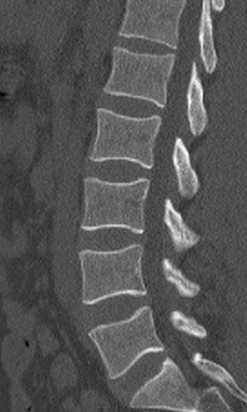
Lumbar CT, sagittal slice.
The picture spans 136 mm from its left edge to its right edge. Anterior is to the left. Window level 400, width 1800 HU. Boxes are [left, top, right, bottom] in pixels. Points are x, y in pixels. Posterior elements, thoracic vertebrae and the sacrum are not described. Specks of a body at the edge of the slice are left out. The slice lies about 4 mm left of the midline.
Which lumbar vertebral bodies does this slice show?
L1, L2, L3, L4 and L5.
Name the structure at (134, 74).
The L1 body.
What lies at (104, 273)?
The L4 body.
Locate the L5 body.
Box [92, 312, 161, 375].
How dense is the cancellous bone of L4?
Mean attenuation inside L4: about 200 HU.
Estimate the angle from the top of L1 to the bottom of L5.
Lordosis from the top of L1 to the bottom of L5 measures about 45°.